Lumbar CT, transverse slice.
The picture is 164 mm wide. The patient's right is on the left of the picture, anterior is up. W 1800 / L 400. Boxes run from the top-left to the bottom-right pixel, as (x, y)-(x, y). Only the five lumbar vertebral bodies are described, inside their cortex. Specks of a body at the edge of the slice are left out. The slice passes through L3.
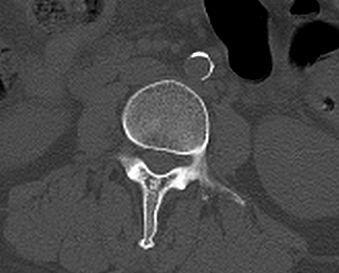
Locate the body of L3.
Box (125, 84)-(207, 152).
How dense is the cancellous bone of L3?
The cancellous bone of L3 measures about 230 HU.